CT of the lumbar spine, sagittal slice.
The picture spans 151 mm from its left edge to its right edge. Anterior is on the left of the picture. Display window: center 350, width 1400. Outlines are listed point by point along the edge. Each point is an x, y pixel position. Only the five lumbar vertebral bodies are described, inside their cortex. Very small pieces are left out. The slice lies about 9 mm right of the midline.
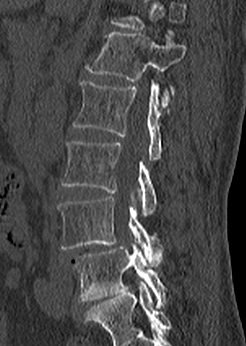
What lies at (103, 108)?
The L2 body.
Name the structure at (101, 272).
The L5 body.
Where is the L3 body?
Outline 71,142 119,147 117,159 111,164 113,192 95,185 64,184 70,169.
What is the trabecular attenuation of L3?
The cancellous bone of L3 measures about 90 HU.